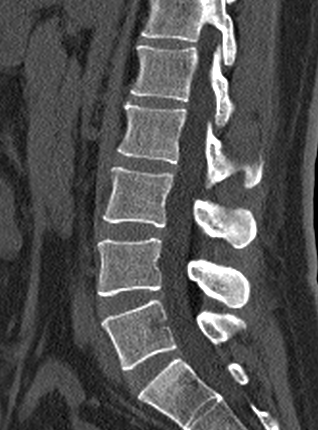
Lumbar spine CT, sagittal slice.
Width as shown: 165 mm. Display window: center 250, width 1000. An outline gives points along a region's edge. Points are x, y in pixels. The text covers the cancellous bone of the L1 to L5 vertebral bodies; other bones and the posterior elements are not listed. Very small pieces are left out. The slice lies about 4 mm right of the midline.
Lumbar vertebral bodies on this slice: L1, L2, L3, L4 and L5. The cancellous bone measures about 180 HU at L1, 200 HU at L2, 180 HU at L3, 180 HU at L4 and 180 HU at L5. Heights of L1 within the cortex: about 24 mm anterior, 22 mm central, 24 mm posterior.
Position of the body of L1: outline 141,48 194,52 186,98 135,92 144,64.
Position of the body of L2: outline 130,107 141,111 183,112 176,138 175,161 119,151 131,124.
Body of L3: outline 116,169 130,175 170,178 161,224 149,219 106,219 119,179.
Position of the body of L4: outline 102,242 121,245 159,242 156,261 149,264 150,267 158,268 158,286 126,287 103,293.
Body of L5: outline 152,304 160,305 164,320 159,322 165,323 173,348 156,350 125,367 106,321.